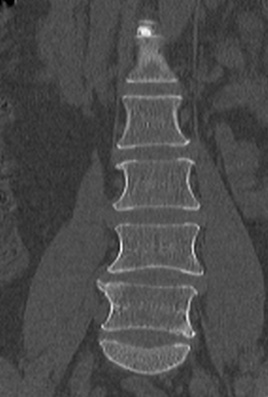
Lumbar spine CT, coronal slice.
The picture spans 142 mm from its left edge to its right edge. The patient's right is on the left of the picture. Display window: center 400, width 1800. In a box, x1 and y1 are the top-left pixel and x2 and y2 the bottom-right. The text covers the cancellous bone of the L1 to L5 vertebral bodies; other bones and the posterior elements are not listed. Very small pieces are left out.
The slice cuts through L1, L2, L3, L4 and L5.
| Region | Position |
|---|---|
| body of L1 | box x1=131 y1=55 x2=172 y2=81; box x1=140 y1=36 x2=155 y2=49 |
| body of L2 | box x1=120 y1=96 x2=185 y2=149 |
| body of L3 | box x1=116 y1=160 x2=198 y2=209 |
| body of L4 | box x1=112 y1=224 x2=202 y2=275 |
| body of L5 | box x1=101 y1=284 x2=194 y2=336 |